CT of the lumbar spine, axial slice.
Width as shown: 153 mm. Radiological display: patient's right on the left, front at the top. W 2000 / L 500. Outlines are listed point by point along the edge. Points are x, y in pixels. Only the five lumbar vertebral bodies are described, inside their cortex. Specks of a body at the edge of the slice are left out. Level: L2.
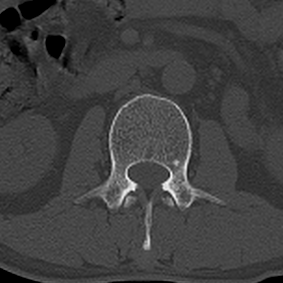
The slice cuts through the L2 vertebral body. Here it is about 42 mm across and 41 mm from front to back. The cancellous bone of L2 measures about 140 HU.
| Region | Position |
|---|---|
| L2 body | outline 145,96 175,105 187,124 189,152 181,173 154,159 140,159 126,170 114,167 111,139 116,117 128,103 |